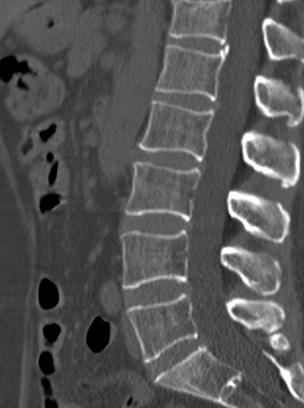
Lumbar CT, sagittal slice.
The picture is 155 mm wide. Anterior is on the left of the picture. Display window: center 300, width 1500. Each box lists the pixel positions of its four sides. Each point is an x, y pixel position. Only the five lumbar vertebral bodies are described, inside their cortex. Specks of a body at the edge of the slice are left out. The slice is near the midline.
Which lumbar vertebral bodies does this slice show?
L1, L2, L3, L4 and L5.
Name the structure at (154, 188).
The L3 body.
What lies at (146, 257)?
The L4 body.
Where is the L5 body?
Box left=129, top=297, right=194, bottom=359.
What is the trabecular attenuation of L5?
The cancellous bone of L5 measures about 120 HU.